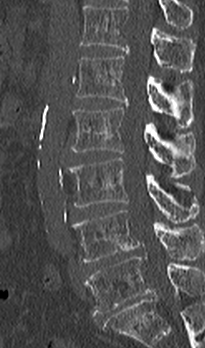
Lumbar spine CT, sagittal slice.
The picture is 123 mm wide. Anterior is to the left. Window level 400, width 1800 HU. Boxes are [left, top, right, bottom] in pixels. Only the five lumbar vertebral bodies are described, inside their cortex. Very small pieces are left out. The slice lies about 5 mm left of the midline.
Lumbar vertebral bodies on this slice: L1, L2, L3, L4 and L5. The cancellous bone measures about 120 HU at L1, 180 HU at L2, 130 HU at L3, 120 HU at L4 and 60 HU at L5. The angle between the upper endplate of L1 and the lower endplate of L5 is about 20°. Heights of L5 within the cortex: about 26 mm anterior, 24 mm central, 26 mm posterior.
The L1 vertebral body is at box [78, 58, 124, 103].
Position of the L2 vertebral body: box [76, 109, 123, 151].
The L3 vertebral body is at box [73, 159, 126, 207].
The L4 vertebral body is at box [76, 211, 134, 262].
The L5 vertebral body is at box [89, 257, 146, 313].